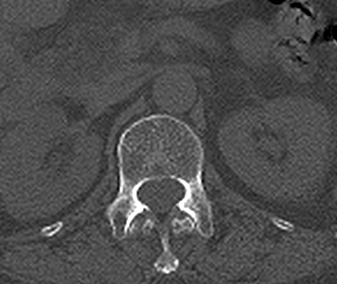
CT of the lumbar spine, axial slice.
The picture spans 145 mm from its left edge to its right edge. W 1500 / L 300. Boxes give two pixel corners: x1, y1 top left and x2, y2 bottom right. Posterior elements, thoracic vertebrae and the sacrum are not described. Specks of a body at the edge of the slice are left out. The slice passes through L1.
The L1 vertebral body is shown. Cross-sectional area of the cancellous bone of L1: about 7.8 cm². The cancellous bone of L1 measures about 90 HU.
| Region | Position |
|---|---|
| L1 body | box x1=120 y1=118 x2=199 y2=187 |